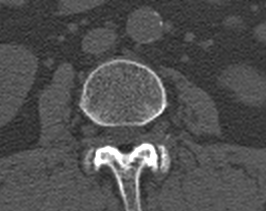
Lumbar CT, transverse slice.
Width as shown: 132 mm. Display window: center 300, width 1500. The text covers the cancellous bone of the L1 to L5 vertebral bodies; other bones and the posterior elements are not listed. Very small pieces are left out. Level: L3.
The L3 vertebral body is shown. Cross-sectional area of the cancellous bone of L3: about 9.7 cm². The cancellous bone of L3 measures about 110 HU.